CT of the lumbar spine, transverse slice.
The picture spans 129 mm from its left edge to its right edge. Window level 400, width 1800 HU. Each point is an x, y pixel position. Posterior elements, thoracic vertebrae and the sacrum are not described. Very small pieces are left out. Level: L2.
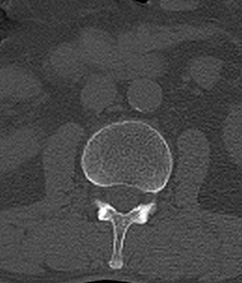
L2 vertebral body: (132, 153).
- The slice cuts through the L2 vertebral body.
- It measures about 46 mm across and 36 mm from front to back on this slice.
- The cancellous bone of L2 measures about 100 HU.